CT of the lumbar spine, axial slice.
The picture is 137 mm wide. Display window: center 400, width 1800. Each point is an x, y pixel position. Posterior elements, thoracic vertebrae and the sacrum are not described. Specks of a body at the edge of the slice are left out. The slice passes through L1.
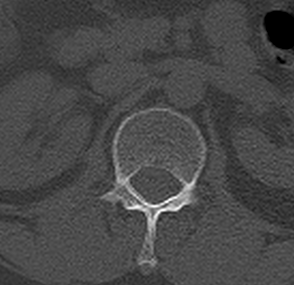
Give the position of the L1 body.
(160, 137).
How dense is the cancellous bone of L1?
The cancellous bone of L1 measures about 80 HU.